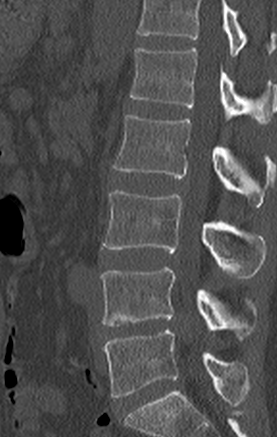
Lumbar spine CT, sagittal slice.
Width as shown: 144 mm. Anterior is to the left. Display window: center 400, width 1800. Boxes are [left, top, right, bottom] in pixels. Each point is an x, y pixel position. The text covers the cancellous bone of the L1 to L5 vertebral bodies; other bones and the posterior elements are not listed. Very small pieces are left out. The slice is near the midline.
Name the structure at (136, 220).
The L3 body.
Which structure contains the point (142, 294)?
The L4 body.
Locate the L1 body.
Box [132, 49, 196, 104].
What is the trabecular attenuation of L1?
The cancellous bone of L1 measures about 160 HU.